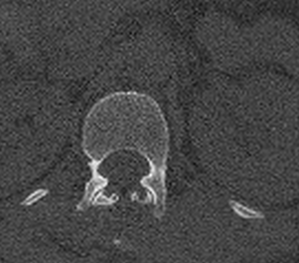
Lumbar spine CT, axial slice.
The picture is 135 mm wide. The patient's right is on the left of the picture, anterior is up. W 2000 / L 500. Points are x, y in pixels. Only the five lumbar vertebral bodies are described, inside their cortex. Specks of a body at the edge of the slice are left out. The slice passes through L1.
The L1 vertebral body is at (130, 120).
The slice cuts through the L1 vertebral body. Cross-sectional area of the cancellous bone of L1: about 8.5 cm².